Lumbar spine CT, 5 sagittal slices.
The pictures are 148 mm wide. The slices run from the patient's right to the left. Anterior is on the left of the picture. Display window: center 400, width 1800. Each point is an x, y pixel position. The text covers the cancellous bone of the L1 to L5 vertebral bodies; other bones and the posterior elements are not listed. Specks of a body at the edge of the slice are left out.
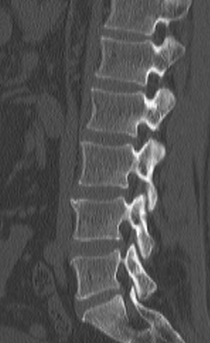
Image 1, 12 mm right of the midline: L1 vertebral body at (123, 61); L2 vertebral body at (115, 112); L3 vertebral body at (103, 164); L4 vertebral body at (97, 219); L5 vertebral body at (95, 274).
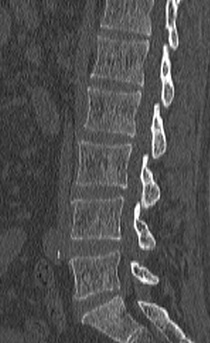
Image 2, 6 mm right of the midline: L1 vertebral body at (121, 61); L2 vertebral body at (114, 111); L3 vertebral body at (99, 164); L4 vertebral body at (93, 219); L5 vertebral body at (91, 274).
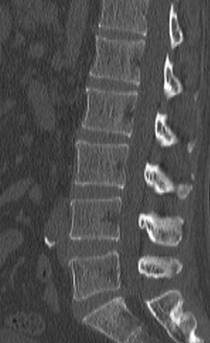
Image 3, near the midline: L1 vertebral body at (114, 58); L2 vertebral body at (106, 110); L3 vertebral body at (96, 161); L4 vertebral body at (87, 223); L5 vertebral body at (90, 274).
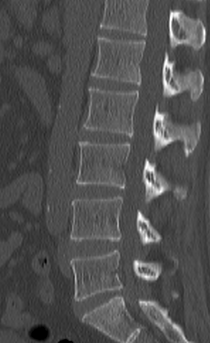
Image 4, 6 mm left of the midline: L1 vertebral body at (120, 60); L2 vertebral body at (113, 111); L3 vertebral body at (101, 163); L4 vertebral body at (93, 219); L5 vertebral body at (92, 274).
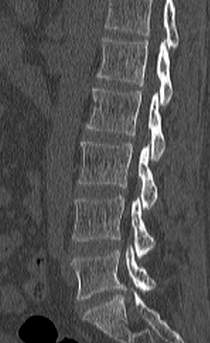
Image 5, 12 mm left of the midline: L1 vertebral body at (123, 60); L2 vertebral body at (115, 112); L3 vertebral body at (103, 164); L4 vertebral body at (96, 219); L5 vertebral body at (95, 274).
- Trabecular attenuation: 140 HU at L1, 130 HU at L2, 130 HU at L3, 120 HU at L4 and 140 HU at L5.
- Lordosis from the top of L1 to the bottom of L5 measures about 20°.
- Inside its endplates, L4 is about 28 mm high at the front, 26 mm centrally and 27 mm at the back.
- Inside its endplates, L1 is about 28 mm high at the front, 27 mm centrally and 29 mm at the back.